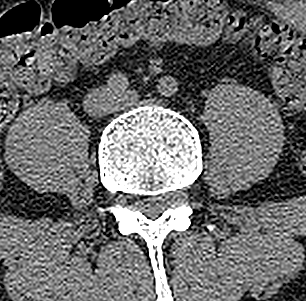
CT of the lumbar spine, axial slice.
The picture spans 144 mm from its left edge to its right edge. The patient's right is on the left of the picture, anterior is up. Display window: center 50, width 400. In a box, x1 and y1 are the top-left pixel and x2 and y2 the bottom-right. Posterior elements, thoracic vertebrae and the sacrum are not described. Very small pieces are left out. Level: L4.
Findings: The slice cuts through the L4 vertebral body. Cross-sectional area of the cancellous bone of L4: about 14.6 cm².
L4 body: box x1=101 y1=109 x2=199 y2=192.